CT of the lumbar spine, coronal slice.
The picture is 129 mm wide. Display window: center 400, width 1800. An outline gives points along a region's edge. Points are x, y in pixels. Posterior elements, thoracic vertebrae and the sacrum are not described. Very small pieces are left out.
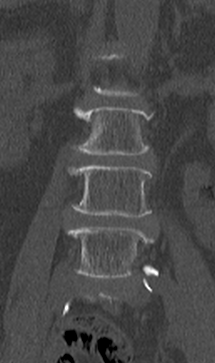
The slice cuts through L2, L3 and L4. The cancellous bone measures about 50 HU at L2, 50 HU at L3 and 50 HU at L4.
L2 vertebral body: outline (99, 110) (131, 110) (135, 112) (135, 136) (145, 147) (144, 151) (137, 154) (124, 154) (122, 152) (99, 154) (82, 149) (85, 145) (91, 144) (100, 135) (101, 120) (97, 114).
Position of the L3 vertebral body: outline (91, 168) (133, 168) (146, 172) (148, 179) (141, 187) (145, 214) (130, 217) (118, 212) (82, 212) (78, 207) (86, 202) (89, 178) (81, 171).
The L4 vertebral body is at outline (90, 229) (130, 230) (140, 235) (125, 267) (128, 274) (101, 277) (83, 272) (88, 261) (77, 233).